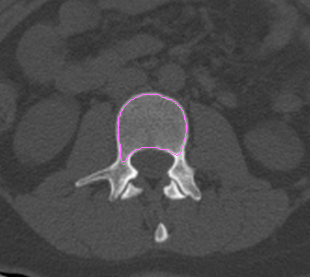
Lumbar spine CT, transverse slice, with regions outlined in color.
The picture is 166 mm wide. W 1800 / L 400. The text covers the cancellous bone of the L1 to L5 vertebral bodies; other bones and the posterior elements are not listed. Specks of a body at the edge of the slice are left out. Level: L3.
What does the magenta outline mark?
The L3 vertebral body.